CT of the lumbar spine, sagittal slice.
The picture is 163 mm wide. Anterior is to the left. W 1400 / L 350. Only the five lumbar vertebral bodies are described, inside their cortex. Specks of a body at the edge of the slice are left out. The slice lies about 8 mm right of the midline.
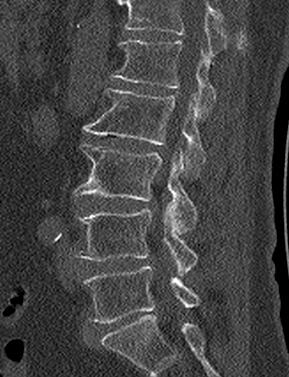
The slice cuts through L1, L2, L3, L4 and L5. Trabecular attenuation: 70 HU at L1, 50 HU at L2, 70 HU at L3, 40 HU at L4 and 50 HU at L5.